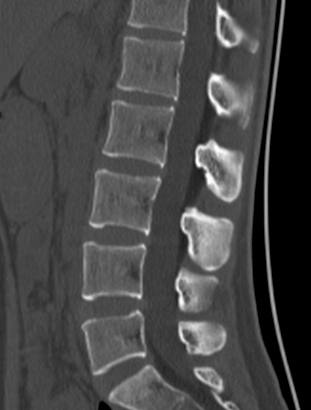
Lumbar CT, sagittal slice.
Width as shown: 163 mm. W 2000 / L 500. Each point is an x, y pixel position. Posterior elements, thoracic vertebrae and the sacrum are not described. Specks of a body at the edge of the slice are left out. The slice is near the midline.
The slice cuts through L1, L2, L3, L4 and L5. The cancellous bone measures about 180 HU at L1, 190 HU at L2, 200 HU at L3, 200 HU at L4 and 210 HU at L5. Heights of L2 within the cortex: about 27 mm anterior, 26 mm central, 29 mm posterior.
{"L1 body": "(151, 66)", "L2 body": "(136, 132)", "L3 body": "(120, 200)", "L4 body": "(109, 269)", "L5 body": "(110, 339)"}